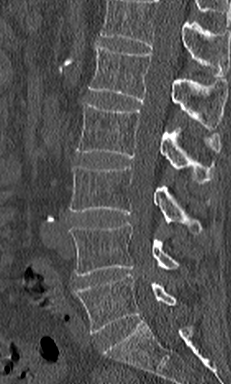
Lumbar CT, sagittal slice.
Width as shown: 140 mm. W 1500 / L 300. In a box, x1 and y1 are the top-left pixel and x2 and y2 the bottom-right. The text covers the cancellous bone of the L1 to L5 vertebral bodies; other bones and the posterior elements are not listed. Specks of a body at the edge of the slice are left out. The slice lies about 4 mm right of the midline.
L1 body: box x1=92 y1=46 x2=149 y2=100.
The L2 body is at box x1=80 y1=105 x2=138 y2=156.
The L3 body is at box x1=72 y1=167 x2=130 y2=213.
The L4 body is at box x1=70 y1=225 x2=131 y2=274.
L5 body: box x1=76 y1=276 x2=138 y2=332.
- The slice cuts through L1, L2, L3, L4 and L5.
- Lordosis from the top of L1 to the bottom of L5 measures about 25°.